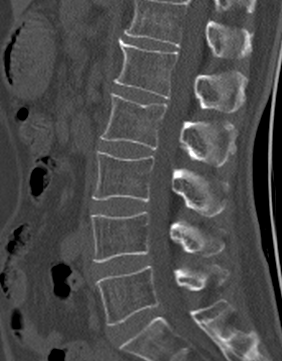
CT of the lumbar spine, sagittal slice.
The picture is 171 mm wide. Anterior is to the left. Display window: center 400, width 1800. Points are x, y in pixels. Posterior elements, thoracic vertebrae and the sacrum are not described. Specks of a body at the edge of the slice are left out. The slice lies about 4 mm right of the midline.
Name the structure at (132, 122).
The body of L2.
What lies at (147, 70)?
The body of L1.
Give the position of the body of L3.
(117, 177).
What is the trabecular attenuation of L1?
The cancellous bone of L1 measures about 80 HU.